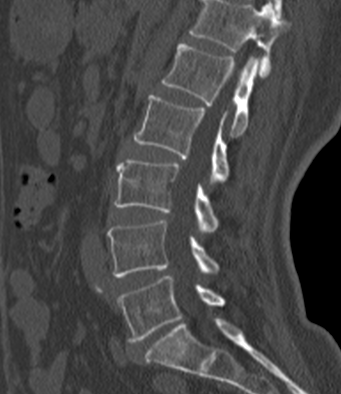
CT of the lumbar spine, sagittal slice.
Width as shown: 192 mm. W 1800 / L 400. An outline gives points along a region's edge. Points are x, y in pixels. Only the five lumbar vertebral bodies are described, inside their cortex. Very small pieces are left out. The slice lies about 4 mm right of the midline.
The slice shows the L1, L2, L3, L4 and L5 vertebral bodies. Trabecular attenuation: 120 HU at L1, 130 HU at L2, 140 HU at L3, 140 HU at L4 and 130 HU at L5. The angle between the upper endplate of L1 and the lower endplate of L5 is about 45°. Heights of L2 within the cortex: about 26 mm anterior, 23 mm central, 26 mm posterior.
Position of the body of L1: outline 181,47 211,56 226,56 232,60 210,101 188,90 166,84 167,76 176,66.
Body of L2: outline 152,97 179,108 203,110 197,125 189,135 185,156 167,147 137,140 135,135 141,135 147,127.
Body of L3: outline 129,162 175,166 173,179 162,186 168,192 168,209 117,205 122,198 123,168.
Position of the body of L4: outline 156,223 165,225 161,242 165,265 139,267 116,274 117,261 111,231 121,226 148,226.
The body of L5 is at outline 165,278 170,278 170,299 179,316 163,322 133,340 134,333 120,299 129,292 152,287.